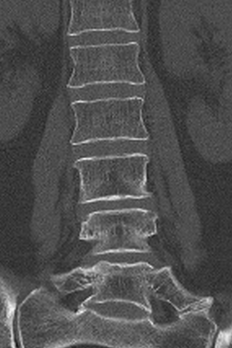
Lumbar CT, coronal slice.
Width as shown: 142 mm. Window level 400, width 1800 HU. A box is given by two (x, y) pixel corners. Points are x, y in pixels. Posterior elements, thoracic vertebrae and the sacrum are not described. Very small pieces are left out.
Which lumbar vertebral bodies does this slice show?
L1, L2, L3, L4 and L5.
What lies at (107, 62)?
The body of L1.
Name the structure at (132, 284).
The body of L5.
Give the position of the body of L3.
Box (77, 155)-(147, 200).
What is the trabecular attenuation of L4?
Mean attenuation inside L4: about 140 HU.